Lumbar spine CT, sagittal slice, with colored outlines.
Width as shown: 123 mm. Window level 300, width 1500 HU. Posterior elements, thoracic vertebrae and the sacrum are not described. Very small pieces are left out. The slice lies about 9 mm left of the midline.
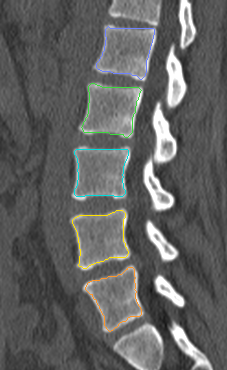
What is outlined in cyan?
The body of L3. The cancellous bone of L3 measures about 250 HU.
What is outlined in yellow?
The cancellous bone of the body of L4.
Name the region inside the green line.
The cancellous bone of the body of L2. Mean attenuation inside L2: about 270 HU.
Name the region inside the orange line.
The body of L5. Trabecular attenuation at L5 is about 240 HU.
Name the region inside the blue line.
The cancellous bone of the body of L1.